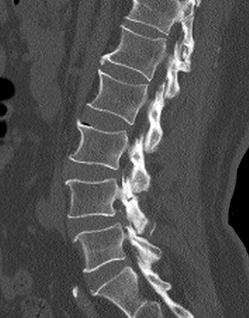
Lumbar CT, 7 sagittal slices.
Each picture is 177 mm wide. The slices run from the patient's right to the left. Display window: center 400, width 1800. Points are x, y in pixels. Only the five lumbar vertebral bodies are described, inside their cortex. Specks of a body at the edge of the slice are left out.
Image 1, 12 mm right of the midline: body of L1 at (141, 53); body of L2 at (123, 99); body of L3 at (97, 147); body of L4 at (88, 198); body of L5 at (101, 246).
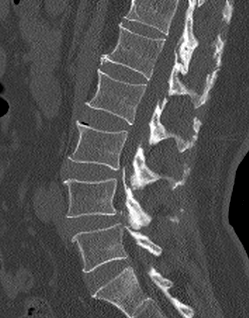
Image 2, 8 mm right of the midline: body of L1 at (135, 51); body of L2 at (120, 98); body of L3 at (100, 147); body of L4 at (86, 198); body of L5 at (97, 247).
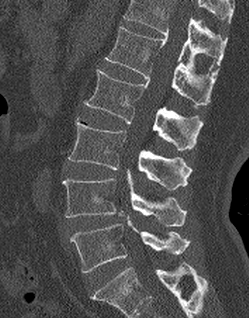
Image 3, 4 mm right of the midline: body of L1 at (131, 50); body of L2 at (112, 95); body of L3 at (93, 146); body of L4 at (85, 198); body of L5 at (95, 247).
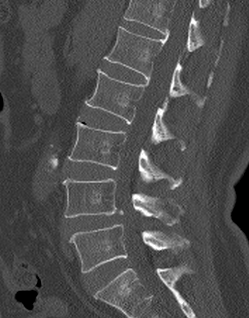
Image 4, near the midline: body of L1 at (132, 50); body of L2 at (111, 95); body of L3 at (93, 145); body of L4 at (84, 198); body of L5 at (94, 247).
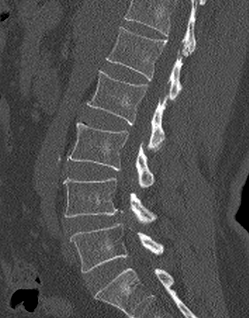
Image 5, 4 mm left of the midline: body of L1 at (132, 50); body of L2 at (113, 96); body of L3 at (98, 146); body of L4 at (84, 198); body of L5 at (95, 247).
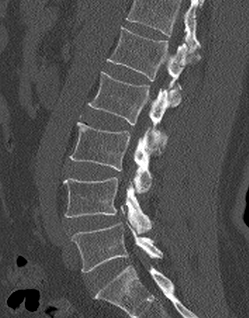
Image 6, 8 mm left of the midline: body of L1 at (142, 54); body of L2 at (125, 100); body of L3 at (95, 146); body of L4 at (85, 198); body of L5 at (97, 246).
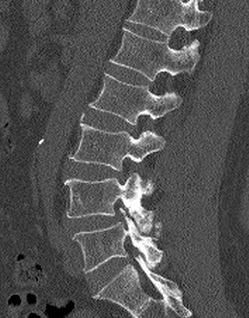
Image 7, 12 mm left of the midline: body of L1 at (146, 55); body of L2 at (127, 101); body of L3 at (100, 147); body of L4 at (87, 197); body of L5 at (97, 246).
Trabecular attenuation: 140 HU at L1, 130 HU at L2, 120 HU at L3, 120 HU at L4 and 150 HU at L5. The angle between the upper endplate of L1 and the lower endplate of L5 is about 35°. Heights of L4 within the cortex: about 26 mm anterior, 21 mm central, 24 mm posterior. Heights of L2 within the cortex: about 25 mm anterior, 22 mm central, 26 mm posterior.